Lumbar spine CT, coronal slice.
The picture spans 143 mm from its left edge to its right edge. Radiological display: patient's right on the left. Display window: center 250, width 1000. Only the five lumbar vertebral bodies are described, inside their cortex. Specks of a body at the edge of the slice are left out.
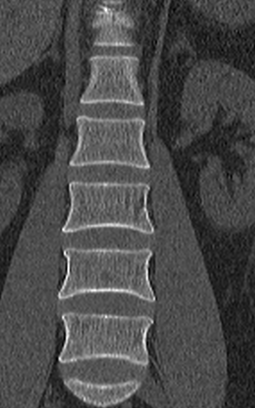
The slice cuts through L1, L2, L3, L4 and L5. The cancellous bone measures about 150 HU at L1, 140 HU at L2, 120 HU at L3, 120 HU at L4 and 150 HU at L5.